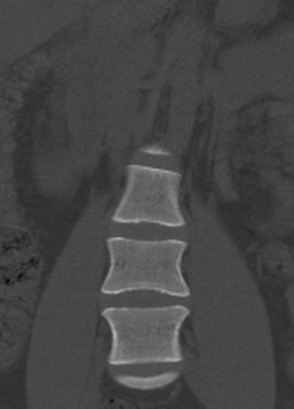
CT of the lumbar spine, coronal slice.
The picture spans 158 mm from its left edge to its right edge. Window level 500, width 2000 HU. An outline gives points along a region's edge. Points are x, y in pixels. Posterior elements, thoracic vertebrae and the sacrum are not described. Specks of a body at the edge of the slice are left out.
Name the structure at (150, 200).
The body of L3.
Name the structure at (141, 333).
The body of L5.
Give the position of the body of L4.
Outline 111,239 141,243 183,243 178,273 187,295 176,295 150,286 131,286 115,293 106,293 104,285 110,276 113,259.
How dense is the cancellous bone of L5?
Trabecular attenuation at L5 is about 270 HU.